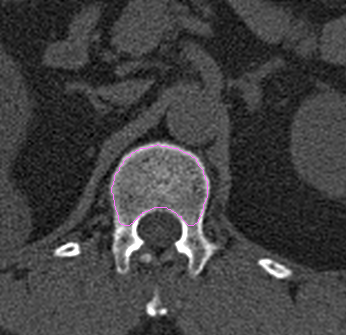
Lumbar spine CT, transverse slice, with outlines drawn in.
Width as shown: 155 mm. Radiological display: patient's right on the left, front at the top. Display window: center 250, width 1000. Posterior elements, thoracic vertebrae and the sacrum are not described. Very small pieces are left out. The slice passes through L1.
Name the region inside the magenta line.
The cancellous bone of the L1 body.